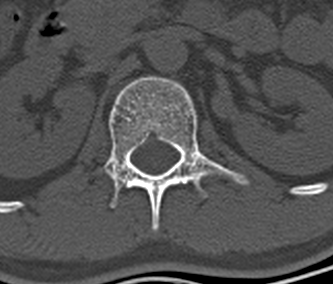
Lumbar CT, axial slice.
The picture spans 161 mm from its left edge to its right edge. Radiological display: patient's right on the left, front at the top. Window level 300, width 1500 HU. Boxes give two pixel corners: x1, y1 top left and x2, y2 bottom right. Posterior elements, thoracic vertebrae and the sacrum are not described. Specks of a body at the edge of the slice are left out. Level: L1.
Findings: The slice cuts through the L1 vertebral body. It measures about 40 mm across and 36 mm from front to back on this slice.
The body of L1 is at box x1=113 y1=80 x2=196 y2=154.